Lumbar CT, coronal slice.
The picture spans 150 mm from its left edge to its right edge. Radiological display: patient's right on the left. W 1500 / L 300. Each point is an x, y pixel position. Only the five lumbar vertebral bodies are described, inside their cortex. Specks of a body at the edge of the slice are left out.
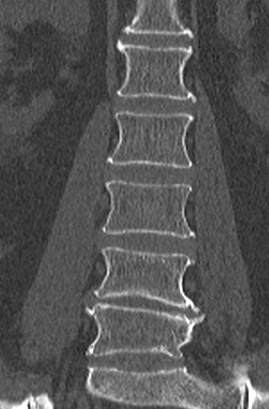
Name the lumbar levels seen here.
L1, L2, L3, L4 and L5.
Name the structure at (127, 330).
The L5 body.
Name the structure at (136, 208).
The L3 body.
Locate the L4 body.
(130, 273).
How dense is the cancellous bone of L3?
Mean attenuation inside L3: about 90 HU.